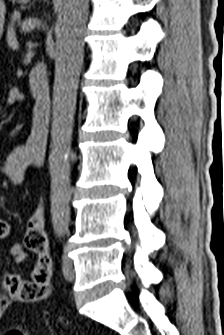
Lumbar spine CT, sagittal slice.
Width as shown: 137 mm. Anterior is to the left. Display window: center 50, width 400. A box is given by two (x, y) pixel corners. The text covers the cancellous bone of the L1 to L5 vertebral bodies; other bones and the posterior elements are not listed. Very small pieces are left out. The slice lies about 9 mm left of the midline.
The slice cuts through L1, L2, L3, L4 and L5. The cancellous bone measures about 200 HU at L1, 150 HU at L2, 170 HU at L3, 180 HU at L4 and 180 HU at L5.
Position of the body of L1: box (89, 37)-(127, 78).
Body of L2: box (86, 87)-(129, 131).
Body of L3: box (80, 142)-(129, 186).
Body of L4: box (75, 197)-(124, 242).
Body of L5: box (72, 246)-(121, 289).